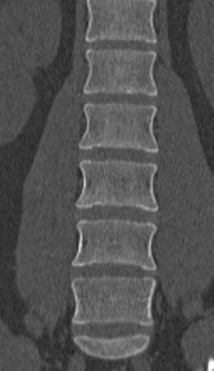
Lumbar CT, coronal slice.
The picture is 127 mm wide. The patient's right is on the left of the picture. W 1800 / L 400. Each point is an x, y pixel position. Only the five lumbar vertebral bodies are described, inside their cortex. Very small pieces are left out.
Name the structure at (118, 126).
The L2 vertebral body.
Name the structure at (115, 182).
The L3 vertebral body.
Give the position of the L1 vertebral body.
(112, 70).
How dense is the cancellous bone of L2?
Mean attenuation inside L2: about 220 HU.